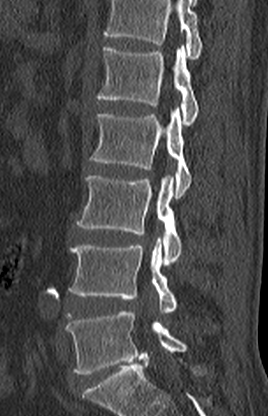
Lumbar spine CT, sagittal slice.
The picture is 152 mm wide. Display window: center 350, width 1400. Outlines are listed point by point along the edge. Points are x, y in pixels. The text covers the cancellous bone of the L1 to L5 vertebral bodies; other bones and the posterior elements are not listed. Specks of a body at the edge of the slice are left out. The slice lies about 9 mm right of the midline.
The slice cuts through L1, L2, L3, L4 and L5.
L1 body: outline 105,49 129,54 157,52 160,55 161,68 154,104 130,98 101,96 109,81.
L2 body: outline 100,116 155,118 156,143 149,167 94,158 102,141.
L3 body: outline 92,177 131,185 148,183 142,232 113,227 87,229 81,225 91,200.
The L4 body is at outline 83,246 93,249 139,248 139,265 134,275 135,295 129,297 124,293 73,292 80,268 79,248.
L5 body: outline 122,314 132,316 128,336 135,355 86,373 78,371 79,353 75,336 69,329 71,321 99,320.